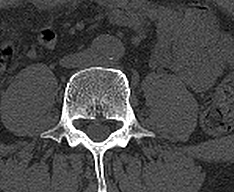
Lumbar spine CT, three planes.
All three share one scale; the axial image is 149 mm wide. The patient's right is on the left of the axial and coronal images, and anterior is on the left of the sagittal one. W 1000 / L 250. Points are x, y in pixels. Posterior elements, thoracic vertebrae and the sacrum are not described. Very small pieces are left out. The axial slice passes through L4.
Image 1, axial: body of L4 at (95, 90).
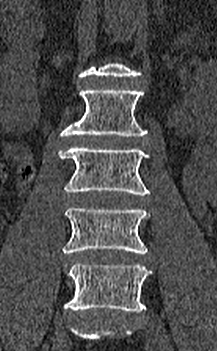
Image 2, coronal: body of L1 at (110, 70); body of L2 at (109, 112); body of L3 at (98, 170); body of L4 at (91, 228); body of L5 at (97, 285).
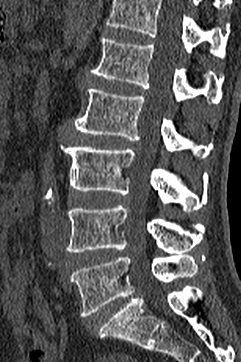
Image 3, sagittal: body of L1 at (122, 62); body of L2 at (107, 114); body of L3 at (95, 169); body of L4 at (90, 229); body of L5 at (97, 285).
Summary: The cancellous bone measures about 170 HU at L1, 170 HU at L2, 170 HU at L3, 180 HU at L4 and 210 HU at L5. The angle between the upper endplate of L1 and the lower endplate of L5 is about 35°. Inside its endplates, L4 is about 26 mm high at the front, 22 mm centrally and 25 mm at the back. Inside its endplates, L2 is about 27 mm high at the front, 23 mm centrally and 26 mm at the back.